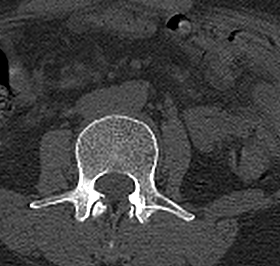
CT of the lumbar spine, axial slice.
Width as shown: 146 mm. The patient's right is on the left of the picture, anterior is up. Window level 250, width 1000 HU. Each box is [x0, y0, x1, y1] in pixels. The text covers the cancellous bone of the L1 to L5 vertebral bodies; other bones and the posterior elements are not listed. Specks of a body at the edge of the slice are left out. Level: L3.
The L3 vertebral body is shown. It measures about 41 mm across and 34 mm from front to back on this slice. The cancellous bone of L3 measures about 170 HU.
Body of L3: box [78, 118, 156, 183].